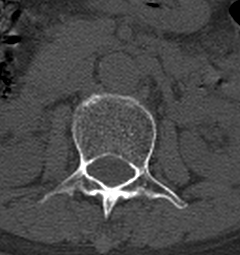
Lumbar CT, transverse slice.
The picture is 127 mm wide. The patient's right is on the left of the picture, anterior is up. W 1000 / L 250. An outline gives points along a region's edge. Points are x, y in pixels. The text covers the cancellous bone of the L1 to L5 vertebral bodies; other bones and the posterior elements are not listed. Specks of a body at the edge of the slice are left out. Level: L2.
The L2 vertebral body is shown. Here it is about 42 mm across and 38 mm from front to back. Mean attenuation inside L2: about 70 HU.
Body of L2: outline 107,96 131,99 150,116 154,137 144,166 110,152 84,160 74,134 76,115 94,98.